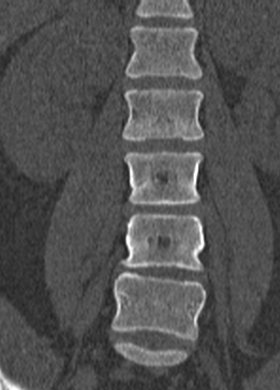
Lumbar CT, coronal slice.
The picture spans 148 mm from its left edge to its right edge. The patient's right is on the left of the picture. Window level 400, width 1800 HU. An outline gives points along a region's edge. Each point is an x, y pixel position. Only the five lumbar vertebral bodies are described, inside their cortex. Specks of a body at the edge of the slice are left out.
The slice shows the L1, L2, L3, L4 and L5 vertebral bodies. Trabecular attenuation: 240 HU at L1, 300 HU at L2, 320 HU at L3, 330 HU at L4 and 250 HU at L5.
The body of L1 is at outline 133,29 197,32 192,55 201,75 127,75 135,52.
The body of L2 is at outline 138,90 199,92 201,98 196,105 195,116 202,135 195,140 129,140 125,134 130,125 132,111 127,95.
Position of the body of L3: outline 131,154 197,154 193,189 198,200 153,206 134,202, leaving out outline 157,172 169,172 169,183 157,183 155,179 155,174.
Body of L4: outline 134,217 194,217 202,234 202,245 193,256 198,266 128,264, leaving out outline 157,234 173,236 171,240 173,245 155,245 157,241.
Position of the body of L5: outline 124,275 200,285 204,298 193,320 194,338 149,325 117,330 113,324 120,312 117,281.